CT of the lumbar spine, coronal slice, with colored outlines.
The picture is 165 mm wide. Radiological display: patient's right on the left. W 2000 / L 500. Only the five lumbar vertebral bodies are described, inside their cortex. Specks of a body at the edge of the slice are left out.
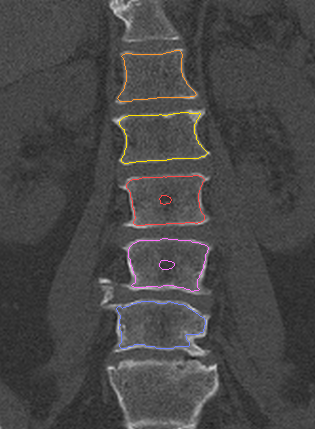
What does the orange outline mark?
The L1 body.
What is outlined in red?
The cancellous bone of the L3 body.
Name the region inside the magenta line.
The L4 body.
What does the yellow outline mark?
The L2 body.
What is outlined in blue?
The cancellous bone of the L5 body. The cancellous bone of L5 measures about 140 HU.